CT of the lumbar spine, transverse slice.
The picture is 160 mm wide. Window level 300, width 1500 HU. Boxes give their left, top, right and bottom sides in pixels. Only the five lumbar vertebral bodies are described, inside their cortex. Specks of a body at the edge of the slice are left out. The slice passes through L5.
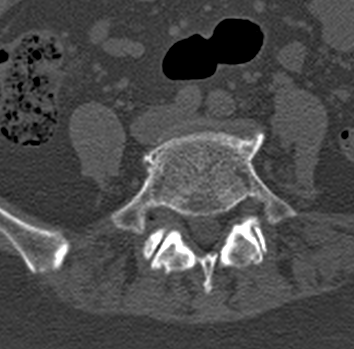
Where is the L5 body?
Box left=147, top=136, right=260, bottom=214.
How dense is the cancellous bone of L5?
Mean attenuation inside L5: about 140 HU.